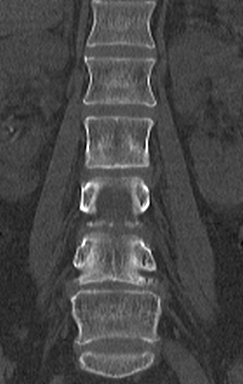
CT of the lumbar spine, coronal slice.
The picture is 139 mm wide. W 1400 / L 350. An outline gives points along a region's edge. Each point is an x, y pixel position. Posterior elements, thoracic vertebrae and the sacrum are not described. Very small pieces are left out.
The body of L1 is at outline 88,58 152,59 148,87 153,104 85,102 92,84.
Position of the body of L2: outline 98,116 147,118 151,122 146,139 145,165 118,163 121,153 129,151 131,148 126,139 118,133 105,138 101,144 101,150 111,158 111,163 89,165 87,121.
The body of L3 appears in 2 pieces: outline 91,185 96,187 96,192 90,205 84,207 83,196 85,190; outline 132,181 138,180 149,194 143,208 135,196.
Body of L4, largest 3 of 4 pieces: outline 87,238 95,238 96,246 87,262 83,265 79,265 76,263 78,251 85,244; outline 93,268 101,268 105,270 108,276 103,280 97,282 83,281 92,271; outline 135,241 140,242 140,244 148,250 152,261 152,266 150,268 142,266 133,260 132,243.
The body of L5 is at outline 122,290 150,292 158,298 156,339 115,334 78,343 81,325 75,312 76,296 80,292.
Lumbar vertebral bodies on this slice: L1, L2, L3, L4 and L5. The cancellous bone measures about 150 HU at L1, 140 HU at L2 and 140 HU at L5.